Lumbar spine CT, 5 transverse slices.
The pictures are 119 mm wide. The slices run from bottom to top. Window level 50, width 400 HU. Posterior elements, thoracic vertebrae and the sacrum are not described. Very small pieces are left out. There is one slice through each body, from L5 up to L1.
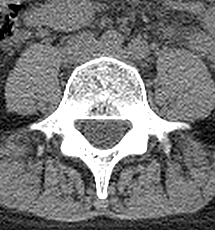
Image 1, axial: L5, about 180 HU.
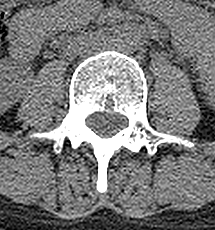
Image 2, axial: L4, about 150 HU.
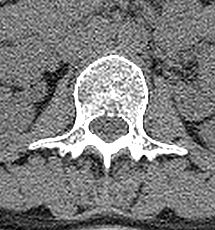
Image 3, axial: L3, about 150 HU.
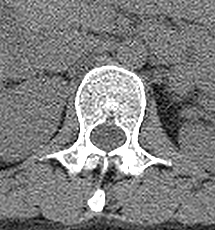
Image 4, axial: L2, about 160 HU.
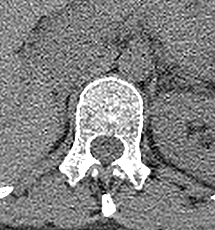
Image 5, axial: L1, about 150 HU.
Summary: Trabecular attenuation: 150 HU at L1, 160 HU at L2, 160 HU at L3, 160 HU at L4 and 170 HU at L5.